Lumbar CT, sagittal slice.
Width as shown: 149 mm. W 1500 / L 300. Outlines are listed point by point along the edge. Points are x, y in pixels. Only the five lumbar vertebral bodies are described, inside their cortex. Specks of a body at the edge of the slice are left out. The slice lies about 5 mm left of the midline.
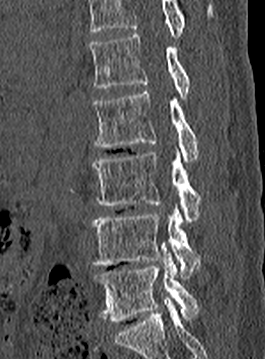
Lumbar vertebral bodies on this slice: L1, L2, L3, L4 and L5.
Position of the body of L1: outline 136,37 137,61 144,73 145,83 111,83 103,88 96,87 97,63 92,44 130,40.
Position of the body of L2: outline 144,95 147,96 144,118 151,126 154,142 134,140 97,145 101,135 101,119 96,104.
The body of L3 is at outline 150,154 154,156 154,170 149,180 157,203 101,204 102,176 95,162.
Position of the body of L4: outline 150,216 156,217 154,248 157,259 111,254 105,263 99,262 101,227 97,225 97,220 101,220 102,225 106,218.
The body of L5 is at outline 152,268 154,280 151,283 151,300 154,310 134,311 115,319 111,315 108,287 99,277 122,270 140,273.